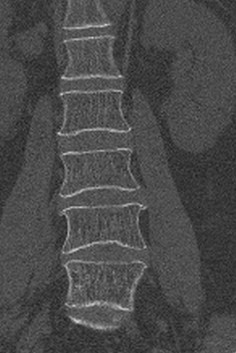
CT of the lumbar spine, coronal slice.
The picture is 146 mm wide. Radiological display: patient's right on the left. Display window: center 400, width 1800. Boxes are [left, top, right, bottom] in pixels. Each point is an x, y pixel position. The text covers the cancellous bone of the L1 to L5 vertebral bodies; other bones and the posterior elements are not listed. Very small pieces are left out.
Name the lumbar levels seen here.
L1, L2, L3, L4 and L5.
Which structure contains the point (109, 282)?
The body of L5.
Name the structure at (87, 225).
The body of L4.
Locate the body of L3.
Box [61, 150, 137, 196].
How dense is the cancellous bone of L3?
Trabecular attenuation at L3 is about 70 HU.